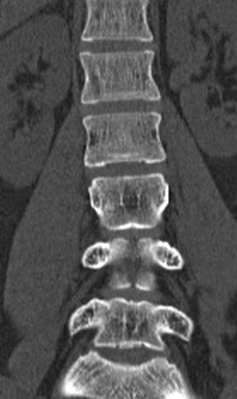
Lumbar CT, coronal slice.
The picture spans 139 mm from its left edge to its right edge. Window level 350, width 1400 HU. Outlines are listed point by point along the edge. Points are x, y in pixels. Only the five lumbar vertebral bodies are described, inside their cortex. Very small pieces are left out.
- Lumbar vertebral bodies on this slice: L1, L2, L3, L4 and L5.
The body of L1 is at outline (82, 52) (150, 52) (152, 57) (148, 71) (158, 98) (92, 100) (84, 103) (88, 73).
Body of L2: outline (118, 114) (160, 116) (155, 127) (162, 160) (123, 158) (97, 165) (88, 163) (90, 137) (86, 120) (91, 115).
Position of the body of L3: outline (149, 175) (158, 175) (165, 184) (165, 203) (157, 220) (143, 225) (129, 219) (122, 226) (107, 226) (103, 213) (92, 204) (96, 179), with a gap at outline (120, 196) (141, 196) (141, 202) (138, 204) (121, 205) (119, 204) (121, 201).
Body of L4, in 2 parts: outline (109, 246) (113, 246) (113, 251) (110, 254) (113, 258) (107, 258) (100, 264) (89, 263) (87, 259) (92, 257) (89, 255) (92, 251); outline (159, 244) (168, 251) (173, 253) (177, 260) (174, 262) (159, 262) (159, 260) (155, 257) (155, 250).
The body of L5 is at outline (120, 301) (124, 304) (136, 305) (138, 307) (146, 305) (153, 312) (165, 309) (162, 312) (175, 319) (176, 328) (159, 329) (157, 333) (157, 337) (161, 344) (159, 346) (151, 344) (98, 344) (97, 340) (103, 331) (104, 325) (100, 322) (89, 322) (89, 319) (97, 312) (95, 308) (101, 308) (103, 305) (112, 305) (113, 302), with a gap at outline (124, 320) (138, 320) (140, 323) (134, 325) (123, 324).